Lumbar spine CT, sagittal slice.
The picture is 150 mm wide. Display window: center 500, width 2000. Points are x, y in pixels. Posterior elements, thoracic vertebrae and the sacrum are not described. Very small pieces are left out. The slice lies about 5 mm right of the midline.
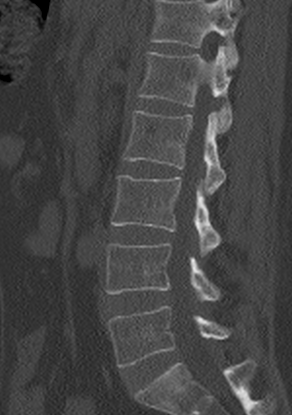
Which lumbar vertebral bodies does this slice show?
L1, L2, L3, L4 and L5.
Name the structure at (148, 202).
The L3 vertebral body.
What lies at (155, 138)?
The L2 vertebral body.
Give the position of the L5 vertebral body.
(136, 336).
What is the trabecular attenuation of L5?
The cancellous bone of L5 measures about 110 HU.
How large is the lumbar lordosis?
The angle between the upper endplate of L1 and the lower endplate of L5 is about 20°.